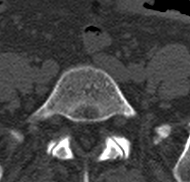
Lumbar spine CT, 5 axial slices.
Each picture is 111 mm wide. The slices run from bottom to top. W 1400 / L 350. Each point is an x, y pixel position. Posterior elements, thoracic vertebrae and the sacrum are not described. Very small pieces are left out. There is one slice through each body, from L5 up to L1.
Image 1, axial: L5 body at (82, 94).
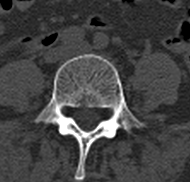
Image 2, axial: L4 body at (91, 80).
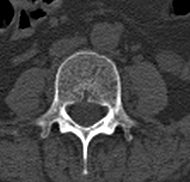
Image 3, axial: L3 body at (89, 74).
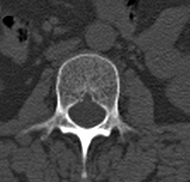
Image 4, axial: L2 body at (92, 74).
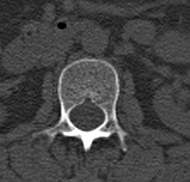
Image 5, axial: L1 body at (95, 79).
Summary: Trabecular attenuation: 150 HU at L1, 150 HU at L2, 150 HU at L3, 140 HU at L4 and 140 HU at L5.